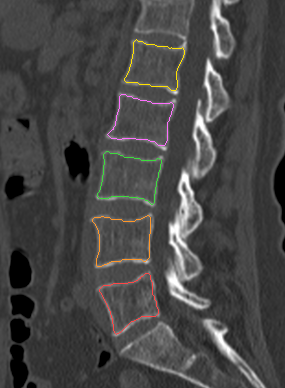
Lumbar spine CT, sagittal slice, with regions outlined in color.
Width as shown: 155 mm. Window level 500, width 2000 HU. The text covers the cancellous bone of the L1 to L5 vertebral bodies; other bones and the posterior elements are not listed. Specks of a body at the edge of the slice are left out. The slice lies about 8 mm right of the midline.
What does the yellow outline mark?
The body of L1.
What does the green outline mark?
The cancellous bone of the body of L3.
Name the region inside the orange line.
The cancellous bone of the body of L4. Mean attenuation inside L4: about 100 HU.
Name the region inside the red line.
The body of L5. The cancellous bone of L5 measures about 110 HU.
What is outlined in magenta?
The body of L2.